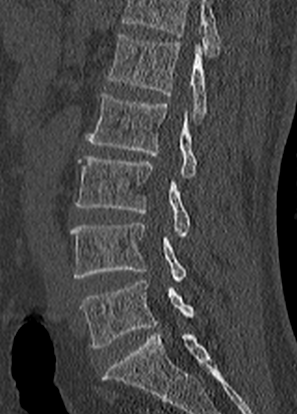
CT of the lumbar spine, sagittal slice.
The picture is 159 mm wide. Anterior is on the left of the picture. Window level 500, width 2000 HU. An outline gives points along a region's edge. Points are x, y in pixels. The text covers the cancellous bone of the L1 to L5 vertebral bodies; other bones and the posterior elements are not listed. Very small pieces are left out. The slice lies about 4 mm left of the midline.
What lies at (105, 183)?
The L3 body.
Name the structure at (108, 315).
The L5 body.
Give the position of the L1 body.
Outline 121,37 131,42 176,42 175,60 169,70 168,93 156,87 109,79 115,67.
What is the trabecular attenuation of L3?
Trabecular attenuation at L3 is about 170 HU.
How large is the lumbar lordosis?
The angle between the upper endplate of L1 and the lower endplate of L5 is about 25°.